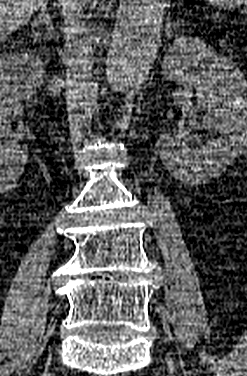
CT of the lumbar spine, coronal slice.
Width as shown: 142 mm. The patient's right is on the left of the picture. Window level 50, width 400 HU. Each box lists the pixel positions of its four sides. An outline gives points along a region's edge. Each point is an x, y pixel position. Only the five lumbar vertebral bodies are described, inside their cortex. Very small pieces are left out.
Lumbar vertebral bodies on this slice: L3, L4 and L5. Trabecular attenuation: 80 HU at L3, 30 HU at L4 and 40 HU at L5.
{"L3 body": "outline (106, 165) (116, 165) (109, 175) (109, 177) (118, 184) (126, 194) (128, 194) (132, 203) (127, 205) (123, 203) (119, 205) (102, 205) (100, 207) (86, 208) (77, 212) (71, 210) (71, 207) (76, 205) (78, 200) (83, 197) (90, 186) (97, 181) (93, 174) (94, 168) (103, 168)", "L4 body": "box left=62, top=226, right=149, bottom=273", "L5 body": "box left=60, top=281, right=154, bottom=328"}